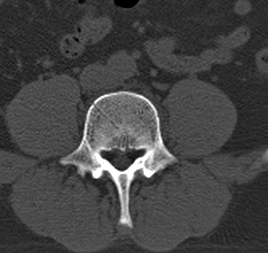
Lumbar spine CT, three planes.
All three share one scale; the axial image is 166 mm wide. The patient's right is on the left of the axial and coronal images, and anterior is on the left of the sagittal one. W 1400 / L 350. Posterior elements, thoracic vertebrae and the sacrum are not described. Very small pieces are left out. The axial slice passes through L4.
Image 1, axial: L4, about 260 HU.
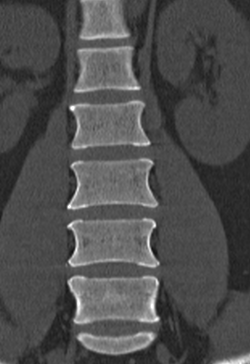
Image 2, coronal: L1, L2, L3, L4 and L5.
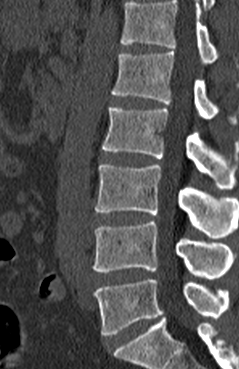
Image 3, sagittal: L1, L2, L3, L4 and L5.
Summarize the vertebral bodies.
Summary: The cancellous bone measures about 260 HU at L1, 270 HU at L2, 260 HU at L3, 260 HU at L4 and 280 HU at L5. The angle between the upper endplate of L1 and the lower endplate of L5 is about 20°. Inside its endplates, L3 is about 29 mm high at the front, 25 mm centrally and 28 mm at the back. Inside its endplates, L4 is about 27 mm high at the front, 24 mm centrally and 28 mm at the back.